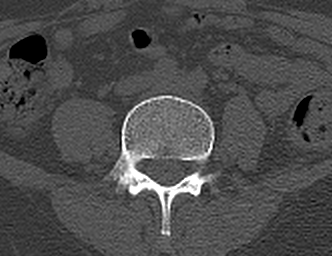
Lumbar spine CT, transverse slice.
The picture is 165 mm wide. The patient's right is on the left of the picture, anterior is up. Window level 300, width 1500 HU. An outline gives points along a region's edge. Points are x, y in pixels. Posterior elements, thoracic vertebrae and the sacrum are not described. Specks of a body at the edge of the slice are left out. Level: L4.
The L4 vertebral body is shown. Cross-sectional area of the cancellous bone of L4: about 10.5 cm². Trabecular attenuation at L4 is about 210 HU.
L4 body: outline 164,98 186,102 207,117 211,138 206,155 132,157 126,152 124,129 130,114 150,100.